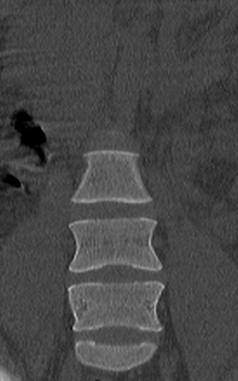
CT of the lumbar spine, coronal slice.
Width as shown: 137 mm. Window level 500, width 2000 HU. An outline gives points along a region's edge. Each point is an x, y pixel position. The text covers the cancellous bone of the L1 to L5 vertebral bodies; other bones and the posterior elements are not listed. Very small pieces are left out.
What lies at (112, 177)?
The L3 body.
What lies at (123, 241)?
The L4 body.
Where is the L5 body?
Outline (142, 282) (156, 282) (163, 288) (154, 306) (158, 331) (129, 323) (75, 328) (78, 319) (69, 288).
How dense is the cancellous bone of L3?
Trabecular attenuation at L3 is about 220 HU.